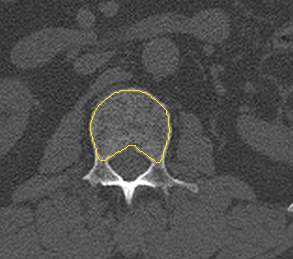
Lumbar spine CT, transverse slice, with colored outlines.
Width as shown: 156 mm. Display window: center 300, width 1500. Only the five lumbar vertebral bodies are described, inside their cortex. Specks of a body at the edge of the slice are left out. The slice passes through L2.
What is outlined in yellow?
The cancellous bone of the L2 vertebral body.